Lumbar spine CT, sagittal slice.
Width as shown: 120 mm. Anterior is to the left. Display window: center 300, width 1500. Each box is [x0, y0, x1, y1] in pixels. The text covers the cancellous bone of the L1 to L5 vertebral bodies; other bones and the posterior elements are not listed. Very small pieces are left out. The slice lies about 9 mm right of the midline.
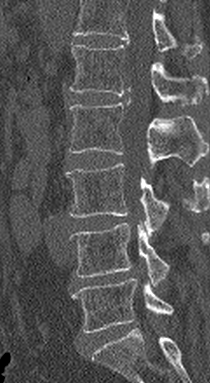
Position of the L1 body: box [73, 47, 124, 94].
L2 body: box [71, 106, 122, 152].
L3 body: box [68, 167, 125, 216].
The L4 body is at box [73, 226, 127, 276].
The L5 body is at box [77, 281, 134, 331].
Lumbar vertebral bodies on this slice: L1, L2, L3, L4 and L5.